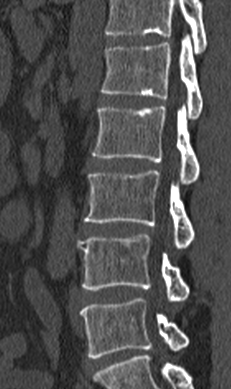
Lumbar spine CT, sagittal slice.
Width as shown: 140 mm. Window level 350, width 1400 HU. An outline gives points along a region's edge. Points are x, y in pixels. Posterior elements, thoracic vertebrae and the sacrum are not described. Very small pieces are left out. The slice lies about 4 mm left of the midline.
- The slice cuts through L1, L2, L3, L4 and L5.
- Trabecular attenuation: 150 HU at L1, 150 HU at L2, 120 HU at L3, 130 HU at L4 and 160 HU at L5.
L1 vertebral body: outline 164,44 168,46 164,97 154,95 150,89 141,94 103,91 110,72 109,49 148,49.
The L2 vertebral body is at outline 153,107 163,109 159,160 150,156 95,154 102,135 102,108 131,110 144,117.
L3 vertebral body: outline 146,173 156,173 151,198 153,222 89,220 93,211 91,175 132,177.
The L4 vertebral body is at outline 143,236 148,239 143,260 147,285 112,283 97,288 85,286 89,274 87,266 89,250 81,247 84,242 89,242 93,238 125,242.
L5 vertebral body: outline 140,299 145,303 143,328 148,347 120,347 93,356 84,311 92,306 119,306.